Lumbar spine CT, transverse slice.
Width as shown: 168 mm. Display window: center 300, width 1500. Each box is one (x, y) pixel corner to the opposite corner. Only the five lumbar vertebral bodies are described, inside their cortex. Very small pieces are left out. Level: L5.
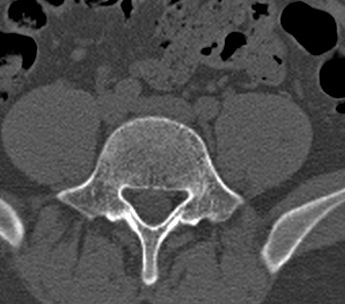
The L5 vertebral body is shown. Cross-sectional area of the cancellous bone of L5: about 15.2 cm².
The body of L5 is at box (94, 118) to (217, 193).